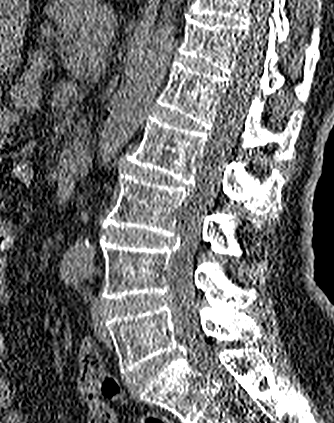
CT of the lumbar spine, sagittal slice.
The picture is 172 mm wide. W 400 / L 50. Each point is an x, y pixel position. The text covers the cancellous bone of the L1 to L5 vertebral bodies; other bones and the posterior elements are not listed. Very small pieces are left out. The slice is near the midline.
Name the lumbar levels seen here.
L1, L2, L3, L4 and L5.
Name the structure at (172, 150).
The L2 body.
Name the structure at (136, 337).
The L5 body.
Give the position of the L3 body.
(142, 205).
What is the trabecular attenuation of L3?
The cancellous bone of L3 measures about 80 HU.
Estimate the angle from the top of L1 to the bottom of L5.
Lordosis from the top of L1 to the bottom of L5 measures about 45°.